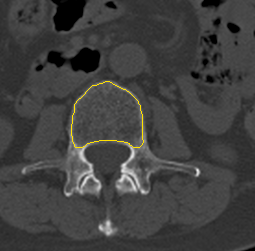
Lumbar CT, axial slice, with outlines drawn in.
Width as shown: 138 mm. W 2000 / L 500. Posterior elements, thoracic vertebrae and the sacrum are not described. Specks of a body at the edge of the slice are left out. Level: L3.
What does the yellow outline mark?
The body of L3. Mean attenuation inside L3: about 70 HU.